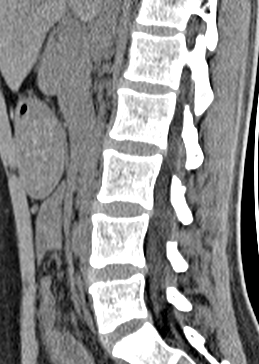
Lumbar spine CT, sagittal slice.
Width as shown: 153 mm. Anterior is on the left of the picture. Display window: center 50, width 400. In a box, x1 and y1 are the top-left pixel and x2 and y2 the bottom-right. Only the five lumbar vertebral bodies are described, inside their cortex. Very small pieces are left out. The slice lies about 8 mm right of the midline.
The slice shows the L1, L2, L3, L4 and L5 vertebral bodies. The cancellous bone measures about 200 HU at L1, 210 HU at L2, 200 HU at L3, 200 HU at L4 and 240 HU at L5.
Body of L1: box x1=127 y1=33 x2=183 y2=86.
The body of L2 is at box x1=111 y1=91 x2=173 y2=145.
The body of L3 is at box x1=100 y1=152 x2=160 y2=205.
Body of L4: box x1=92 y1=216 x2=145 y2=265.
Body of L5: box x1=91 y1=277 x2=143 y2=331.